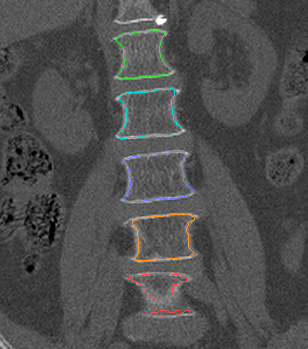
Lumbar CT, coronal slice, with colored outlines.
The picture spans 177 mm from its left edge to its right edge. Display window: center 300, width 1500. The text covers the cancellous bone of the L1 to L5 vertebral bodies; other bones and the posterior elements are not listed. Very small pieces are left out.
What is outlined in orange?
The L4 vertebral body. Mean attenuation inside L4: about 50 HU.
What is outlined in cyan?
The L2 vertebral body. The cancellous bone of L2 measures about 60 HU.
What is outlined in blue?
The cancellous bone of the L3 vertebral body. The cancellous bone of L3 measures about 70 HU.
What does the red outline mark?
The L5 vertebral body. The cancellous bone of L5 measures about 50 HU.
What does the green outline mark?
The L1 vertebral body. Mean attenuation inside L1: about 110 HU.